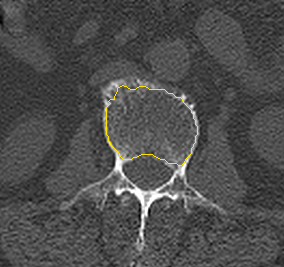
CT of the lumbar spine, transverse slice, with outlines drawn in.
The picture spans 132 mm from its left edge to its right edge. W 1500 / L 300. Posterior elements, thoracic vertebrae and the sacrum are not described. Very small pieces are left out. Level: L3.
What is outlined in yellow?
The L3 vertebral body.